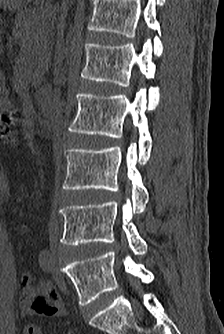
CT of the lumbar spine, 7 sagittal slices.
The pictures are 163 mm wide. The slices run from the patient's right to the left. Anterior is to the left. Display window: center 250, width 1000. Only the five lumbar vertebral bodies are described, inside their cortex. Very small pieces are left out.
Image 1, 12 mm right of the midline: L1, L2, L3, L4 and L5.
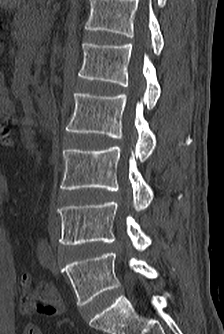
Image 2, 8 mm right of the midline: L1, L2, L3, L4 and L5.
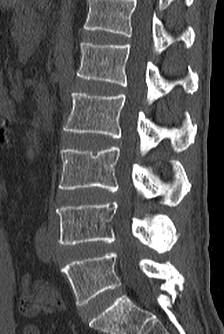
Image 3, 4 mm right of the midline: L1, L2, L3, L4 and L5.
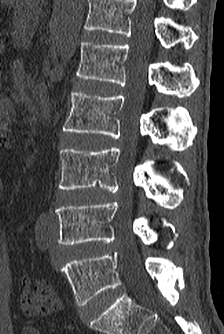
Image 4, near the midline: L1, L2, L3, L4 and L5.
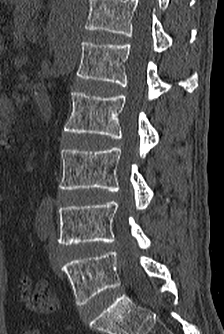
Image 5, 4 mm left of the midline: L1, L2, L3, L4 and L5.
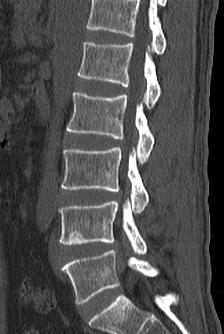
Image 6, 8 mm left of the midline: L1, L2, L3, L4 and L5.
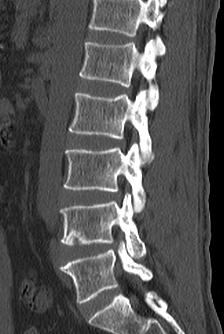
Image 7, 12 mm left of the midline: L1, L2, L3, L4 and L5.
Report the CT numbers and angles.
- The cancellous bone measures about 140 HU at L1, 140 HU at L2, 130 HU at L3, 140 HU at L4 and 160 HU at L5.
- The angle between the upper endplate of L1 and the lower endplate of L5 is about 35°.
- Heights of L1 within the cortex: about 25 mm anterior, 23 mm central, 27 mm posterior.
- Inside its endplates, L3 is about 28 mm high at the front, 20 mm centrally and 28 mm at the back.